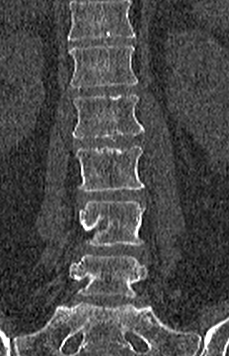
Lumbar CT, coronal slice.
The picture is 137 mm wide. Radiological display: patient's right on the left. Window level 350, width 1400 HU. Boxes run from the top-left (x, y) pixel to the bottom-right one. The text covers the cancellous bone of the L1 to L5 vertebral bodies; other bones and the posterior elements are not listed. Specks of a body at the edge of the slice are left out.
- The slice cuts through L1, L2, L3, L4 and L5.
- The cancellous bone measures about 160 HU at L1, 140 HU at L2, 120 HU at L3, 130 HU at L4 and 130 HU at L5.
Position of the body of L1: box (73, 46) to (136, 86).
The body of L2 is at box (75, 96) to (140, 138).
Position of the body of L3: box (78, 148) to (140, 190).
Body of L4: box (83, 203) to (140, 245).
Body of L5: box (76, 258) to (145, 295).